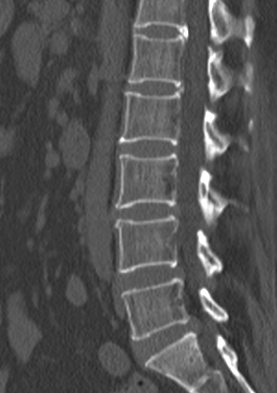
CT of the lumbar spine, sagittal slice.
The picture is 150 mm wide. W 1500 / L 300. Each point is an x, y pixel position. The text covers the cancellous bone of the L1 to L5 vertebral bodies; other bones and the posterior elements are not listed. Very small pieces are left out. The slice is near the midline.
Position of the L1 vertebral body: (154, 59).
Position of the L2 vertebral body: (148, 118).
The L3 vertebral body is at (143, 180).
L4 vertebral body: (143, 243).
Position of the L5 vertebral body: (150, 308).
Lumbar vertebral bodies on this slice: L1, L2, L3, L4 and L5. The cancellous bone measures about 150 HU at L1, 150 HU at L2, 150 HU at L3, 130 HU at L4 and 160 HU at L5. The angle between the upper endplate of L1 and the lower endplate of L5 is about 25°. Heights of L5 within the cortex: about 26 mm anterior, 21 mm central, 22 mm posterior.